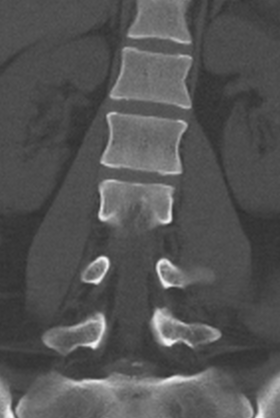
Lumbar CT, coronal slice.
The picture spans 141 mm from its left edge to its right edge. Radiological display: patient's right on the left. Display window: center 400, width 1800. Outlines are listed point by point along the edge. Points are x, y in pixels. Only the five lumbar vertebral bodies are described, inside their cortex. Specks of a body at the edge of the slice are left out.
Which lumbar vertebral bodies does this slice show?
L1, L2 and L3.
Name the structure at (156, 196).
The L3 body.
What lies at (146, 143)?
The L2 body.
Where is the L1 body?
Outline 127,51 187,57 184,89 190,102 179,105 133,97 113,97 112,91 124,73 124,55.
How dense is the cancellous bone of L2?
Mean attenuation inside L2: about 280 HU.